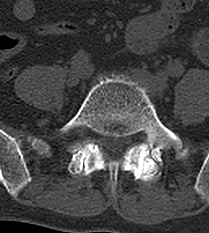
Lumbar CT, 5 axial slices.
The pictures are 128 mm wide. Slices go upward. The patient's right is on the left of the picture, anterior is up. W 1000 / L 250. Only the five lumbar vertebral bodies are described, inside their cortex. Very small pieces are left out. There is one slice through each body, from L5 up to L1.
Image 1, axial: L5, about 150 HU.
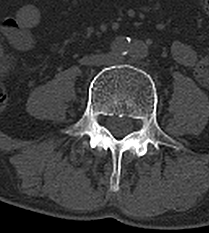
Image 2, axial: L4, about 90 HU.
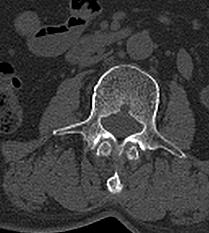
Image 3, axial: L3, about 100 HU.
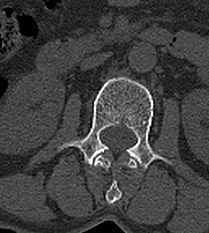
Image 4, axial: L2, about 110 HU.
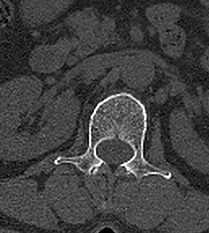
Image 5, axial: L1, about 120 HU.
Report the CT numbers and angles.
Summary: The cancellous bone measures about 110 HU at L1, 100 HU at L2, 90 HU at L3, 70 HU at L4 and 120 HU at L5.